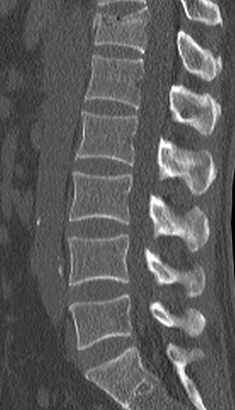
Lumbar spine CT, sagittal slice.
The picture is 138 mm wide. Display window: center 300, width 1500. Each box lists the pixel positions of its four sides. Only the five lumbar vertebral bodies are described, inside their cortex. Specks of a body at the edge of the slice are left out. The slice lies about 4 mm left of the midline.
Findings: The slice shows the L1, L2, L3, L4 and L5 vertebral bodies. The cancellous bone measures about 140 HU at L1, 140 HU at L2, 130 HU at L3, 140 HU at L4 and 150 HU at L5. The angle between the upper endplate of L1 and the lower endplate of L5 is about 20°.
L1 body: box left=88, top=56, right=142, bottom=106.
L2 body: box left=78, top=112, right=135, bottom=164.
Position of the L3 body: box left=71, top=173, right=130, bottom=222.
The L4 body is at box left=71, top=236, right=127, bottom=285.
Position of the L5 body: box left=71, top=297, right=129, bottom=348.